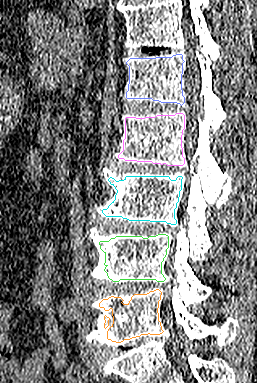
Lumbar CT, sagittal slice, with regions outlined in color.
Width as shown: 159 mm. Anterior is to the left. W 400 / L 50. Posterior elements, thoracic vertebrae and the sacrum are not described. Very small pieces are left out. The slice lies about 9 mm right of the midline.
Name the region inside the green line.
The L4 vertebral body. Trabecular attenuation at L4 is about 160 HU.
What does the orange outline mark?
The L5 vertebral body.
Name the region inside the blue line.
The cancellous bone of the L1 vertebral body. Trabecular attenuation at L1 is about 150 HU.
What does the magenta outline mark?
The cancellous bone of the L2 vertebral body.
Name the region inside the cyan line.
The L3 vertebral body.